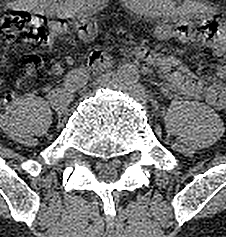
CT of the lumbar spine, 5 transverse slices.
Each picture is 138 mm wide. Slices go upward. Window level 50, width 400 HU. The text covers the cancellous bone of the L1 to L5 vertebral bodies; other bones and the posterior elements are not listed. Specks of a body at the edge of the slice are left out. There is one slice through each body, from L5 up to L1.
Image 1, axial: L5, about 160 HU.
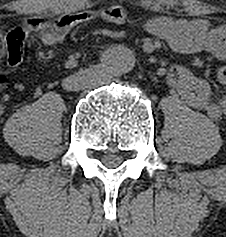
Image 2, axial: L4, about 120 HU.
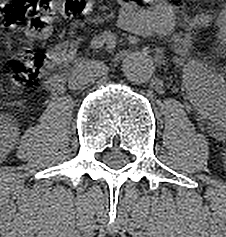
Image 3, axial: L3, about 110 HU.
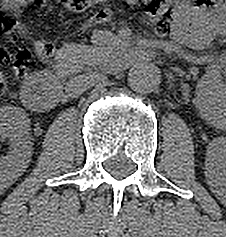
Image 4, axial: L2, about 110 HU.
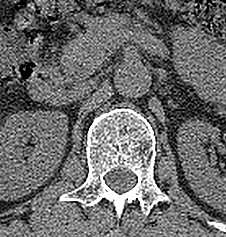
Image 5, axial: L1, about 110 HU.
Trabecular attenuation: 120 HU at L1, 140 HU at L2, 130 HU at L3, 140 HU at L4 and 160 HU at L5.